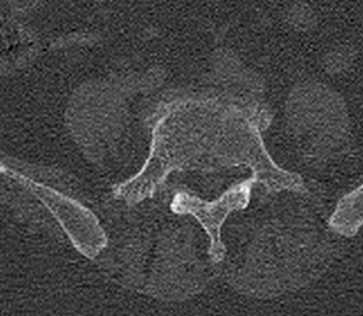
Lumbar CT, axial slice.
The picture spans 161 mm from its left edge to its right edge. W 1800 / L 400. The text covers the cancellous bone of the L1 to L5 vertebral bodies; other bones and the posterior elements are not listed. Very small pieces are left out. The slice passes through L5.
Findings: The slice cuts through the L5 vertebral body. It measures about 54 mm across and 34 mm from front to back on this slice. The cancellous bone of L5 measures about 110 HU.